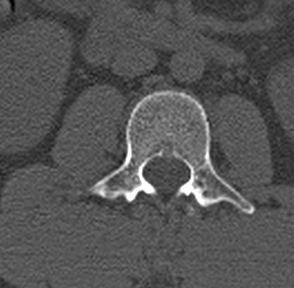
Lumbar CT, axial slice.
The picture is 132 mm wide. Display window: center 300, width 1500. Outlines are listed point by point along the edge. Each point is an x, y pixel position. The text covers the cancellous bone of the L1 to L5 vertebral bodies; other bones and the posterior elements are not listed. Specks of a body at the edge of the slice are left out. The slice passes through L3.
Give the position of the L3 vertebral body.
Outline 160,94 182,95 200,106 207,125 203,157 187,161 177,154 157,153 138,160 131,155 128,130 133,113 144,100.
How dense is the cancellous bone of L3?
The cancellous bone of L3 measures about 190 HU.